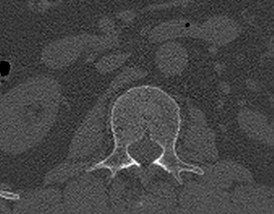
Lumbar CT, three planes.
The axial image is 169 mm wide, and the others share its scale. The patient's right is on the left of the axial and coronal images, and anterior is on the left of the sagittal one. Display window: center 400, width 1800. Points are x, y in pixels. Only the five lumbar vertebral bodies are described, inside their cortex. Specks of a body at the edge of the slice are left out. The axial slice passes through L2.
Image 1, axial: body of L2 at (141, 111).
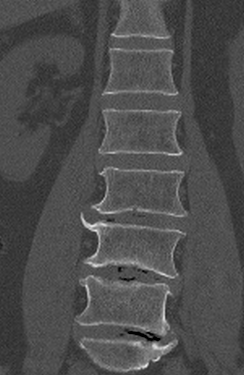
Image 2, coronal: body of L1 at (133, 70); body of L2 at (128, 131); body of L3 at (155, 191); body of L4 at (151, 247); body of L5 at (134, 304).
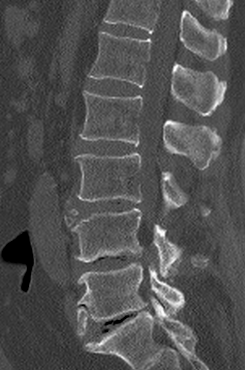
Image 3, sagittal: body of L1 at (122, 58); body of L2 at (109, 118); body of L3 at (104, 177); body of L4 at (106, 232); body of L5 at (110, 291).
Trabecular attenuation: 100 HU at L1, 100 HU at L2, 90 HU at L3, 110 HU at L4 and 120 HU at L5. Lordosis from the top of L1 to the bottom of L5 measures about 25°. Heights of L1 within the cortex: about 28 mm anterior, 24 mm central, 27 mm posterior. Inside its endplates, L2 is about 28 mm high at the front, 25 mm centrally and 27 mm at the back.